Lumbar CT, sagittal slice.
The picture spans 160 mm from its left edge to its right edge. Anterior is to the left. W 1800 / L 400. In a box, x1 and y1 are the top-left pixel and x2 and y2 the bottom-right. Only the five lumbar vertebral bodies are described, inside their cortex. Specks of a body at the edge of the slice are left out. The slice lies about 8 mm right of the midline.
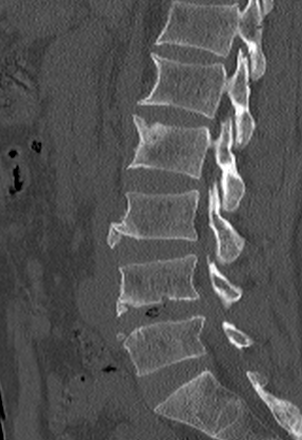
The slice shows the L1, L2, L3, L4 and L5 vertebral bodies.
The L1 body is at box x1=151 y1=58 x2=223 y2=117.
L2 body: box x1=137 y1=119 x2=207 y2=177.
L3 body: box x1=122 y1=192 x2=196 y2=239.
The L4 body is at box x1=122 y1=256 x2=196 y2=305.
The L5 body is at box x1=126 y1=316 x2=203 y2=375.